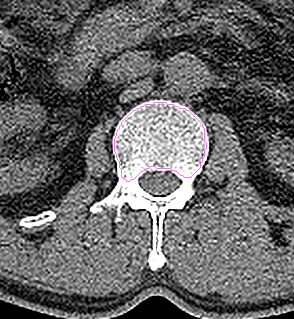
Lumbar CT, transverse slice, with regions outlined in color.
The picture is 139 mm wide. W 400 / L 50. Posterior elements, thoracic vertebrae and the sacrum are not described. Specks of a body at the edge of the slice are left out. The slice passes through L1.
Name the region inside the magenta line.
The body of L1.